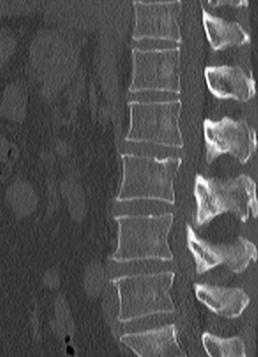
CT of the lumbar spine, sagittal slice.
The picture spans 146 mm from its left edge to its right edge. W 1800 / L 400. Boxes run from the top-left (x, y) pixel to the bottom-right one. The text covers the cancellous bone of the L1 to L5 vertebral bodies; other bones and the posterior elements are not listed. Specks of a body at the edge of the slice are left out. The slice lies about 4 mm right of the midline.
- Lumbar vertebral bodies on this slice: L1, L2, L3, L4 and L5.
- The cancellous bone measures about 130 HU at L1, 120 HU at L2, 120 HU at L3, 130 HU at L4 and 130 HU at L5.
- Lordosis from the top of L1 to the bottom of L5 measures about 10°.
- Inside its endplates, L2 is about 22 mm high at the front, 21 mm centrally and 26 mm at the back.
The body of L1 is at box (131, 49) to (178, 92).
The body of L2 is at box (128, 101) to (180, 147).
The body of L3 is at box (120, 155) to (178, 201).
The body of L4 is at box (114, 215) to (171, 261).
Body of L5: box (115, 273) to (172, 321).